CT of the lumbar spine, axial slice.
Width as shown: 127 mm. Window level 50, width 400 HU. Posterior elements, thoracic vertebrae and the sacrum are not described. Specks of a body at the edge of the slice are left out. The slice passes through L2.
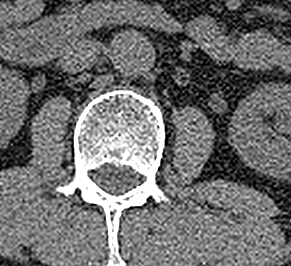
Findings: The L2 vertebral body is shown. Here it is about 37 mm across and 35 mm from front to back.